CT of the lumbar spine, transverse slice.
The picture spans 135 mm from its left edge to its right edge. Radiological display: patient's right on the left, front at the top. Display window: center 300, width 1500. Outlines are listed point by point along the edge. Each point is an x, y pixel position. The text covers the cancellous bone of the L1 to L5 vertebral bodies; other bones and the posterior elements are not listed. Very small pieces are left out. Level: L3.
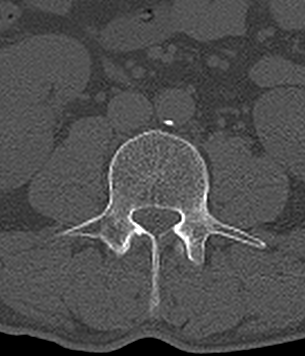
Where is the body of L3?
Outline 151,131 184,142 203,161 207,187 195,217 161,205 144,205 128,214 111,210 114,158 131,141.
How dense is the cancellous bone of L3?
The cancellous bone of L3 measures about 110 HU.